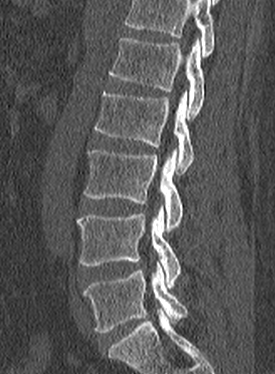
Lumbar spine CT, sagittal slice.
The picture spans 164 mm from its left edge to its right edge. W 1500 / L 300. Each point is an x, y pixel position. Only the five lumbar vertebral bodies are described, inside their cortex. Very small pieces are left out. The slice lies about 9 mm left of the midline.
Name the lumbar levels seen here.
L1, L2, L3, L4 and L5.
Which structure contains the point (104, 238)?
The L4 vertebral body.
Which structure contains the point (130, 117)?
The L2 vertebral body.
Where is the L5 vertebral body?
(114, 302).
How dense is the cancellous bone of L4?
The cancellous bone of L4 measures about 150 HU.